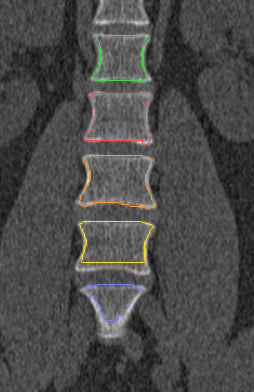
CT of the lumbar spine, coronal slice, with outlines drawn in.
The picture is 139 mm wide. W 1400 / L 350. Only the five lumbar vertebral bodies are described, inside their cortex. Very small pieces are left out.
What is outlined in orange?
The cancellous bone of the L3 body.
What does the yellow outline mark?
The cancellous bone of the L4 body.
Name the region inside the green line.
The cancellous bone of the L1 body. Mean attenuation inside L1: about 170 HU.
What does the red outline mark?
The cancellous bone of the L2 body.
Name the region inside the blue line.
The cancellous bone of the L5 body.